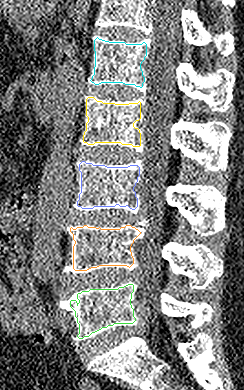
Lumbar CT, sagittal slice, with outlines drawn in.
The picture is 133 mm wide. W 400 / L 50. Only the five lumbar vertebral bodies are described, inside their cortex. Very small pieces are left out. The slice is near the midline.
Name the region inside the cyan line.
The cancellous bone of the body of L1.
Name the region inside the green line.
The body of L5.
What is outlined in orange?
The cancellous bone of the body of L4. Trabecular attenuation at L4 is about 100 HU.
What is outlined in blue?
The cancellous bone of the body of L3.
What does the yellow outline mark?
The body of L2. The cancellous bone of L2 measures about 150 HU.